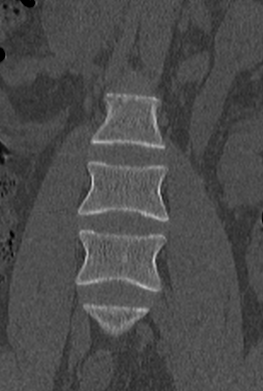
Lumbar CT, coronal slice.
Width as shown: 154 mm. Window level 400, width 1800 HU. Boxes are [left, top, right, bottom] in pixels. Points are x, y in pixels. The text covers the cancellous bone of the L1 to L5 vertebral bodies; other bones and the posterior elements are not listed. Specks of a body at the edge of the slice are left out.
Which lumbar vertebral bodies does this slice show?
L2, L3, L4 and L5.
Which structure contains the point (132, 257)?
The body of L4.
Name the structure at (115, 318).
The body of L5.
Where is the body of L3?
Box [81, 163, 166, 220].
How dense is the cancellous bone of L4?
The cancellous bone of L4 measures about 160 HU.